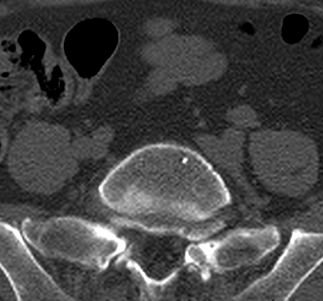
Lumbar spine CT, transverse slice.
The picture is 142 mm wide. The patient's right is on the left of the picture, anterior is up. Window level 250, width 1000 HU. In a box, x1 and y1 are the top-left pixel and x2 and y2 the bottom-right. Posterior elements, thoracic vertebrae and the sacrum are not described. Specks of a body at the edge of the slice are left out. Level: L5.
The L5 vertebral body is shown. It measures about 55 mm across and 29 mm from front to back on this slice. The cancellous bone of L5 measures about 110 HU.
Position of the L5 body: box x1=102 y1=147 x2=227 y2=213.